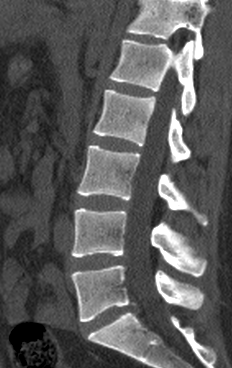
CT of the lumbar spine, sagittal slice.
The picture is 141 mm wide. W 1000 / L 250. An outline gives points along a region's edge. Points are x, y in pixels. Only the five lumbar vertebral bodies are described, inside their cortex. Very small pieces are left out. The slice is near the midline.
The slice cuts through L1, L2, L3, L4 and L5. Heights of L3 within the cortex: about 30 mm anterior, 25 mm central, 27 mm posterior.
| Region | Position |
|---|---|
| L1 vertebral body | outline 126,43 137,46 165,46 168,59 157,87 146,87 113,78 124,58 |
| L2 vertebral body | outline 108,92 128,98 154,100 140,143 117,136 103,136 96,132 106,110 |
| L3 vertebral body | outline 91,147 112,154 135,154 134,171 129,177 129,197 88,195 81,192 90,162 |
| L4 vertebral body | outline 79,210 91,213 115,211 123,213 125,219 121,234 121,251 74,254 |
| L5 vertebral body | outline 119,267 122,268 121,282 114,286 125,290 126,303 106,305 88,320 82,320 82,305 74,276 82,270 108,270 |